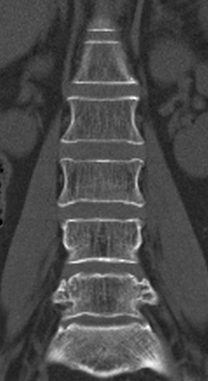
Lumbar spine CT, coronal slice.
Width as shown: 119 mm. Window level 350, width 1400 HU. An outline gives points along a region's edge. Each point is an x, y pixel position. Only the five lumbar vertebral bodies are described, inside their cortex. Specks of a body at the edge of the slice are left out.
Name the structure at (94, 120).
The L2 body.
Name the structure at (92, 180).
The L3 body.
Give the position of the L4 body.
Outline 94,219 138,222 139,242 131,254 134,260 71,261 74,251 66,244 67,223.
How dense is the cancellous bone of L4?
Trabecular attenuation at L4 is about 110 HU.